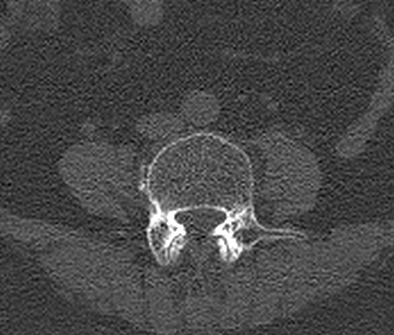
Lumbar CT, transverse slice.
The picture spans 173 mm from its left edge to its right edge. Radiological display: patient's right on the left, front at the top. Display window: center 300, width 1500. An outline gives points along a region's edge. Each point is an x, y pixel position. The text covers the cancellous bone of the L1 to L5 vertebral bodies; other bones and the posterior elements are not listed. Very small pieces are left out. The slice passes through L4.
The L4 body is at outline 195,136 213,136 247,159 252,178 248,209 234,213 205,204 164,211 152,199 149,175 154,161 170,145.
The L4 vertebral body is shown. It measures about 45 mm across and 34 mm from front to back on this slice. The cancellous bone of L4 measures about 50 HU.